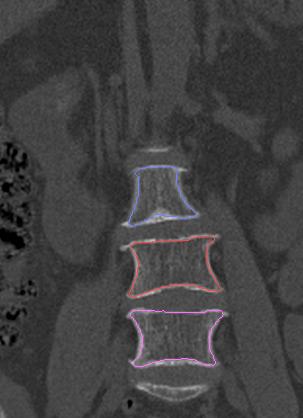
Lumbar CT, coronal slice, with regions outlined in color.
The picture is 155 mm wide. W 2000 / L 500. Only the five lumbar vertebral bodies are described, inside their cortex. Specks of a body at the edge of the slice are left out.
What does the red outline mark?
The body of L4. Mean attenuation inside L4: about 90 HU.
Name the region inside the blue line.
The body of L3. The cancellous bone of L3 measures about 160 HU.
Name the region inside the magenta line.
The cancellous bone of the body of L5.